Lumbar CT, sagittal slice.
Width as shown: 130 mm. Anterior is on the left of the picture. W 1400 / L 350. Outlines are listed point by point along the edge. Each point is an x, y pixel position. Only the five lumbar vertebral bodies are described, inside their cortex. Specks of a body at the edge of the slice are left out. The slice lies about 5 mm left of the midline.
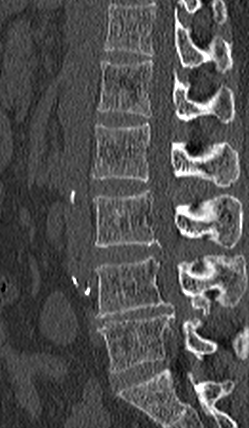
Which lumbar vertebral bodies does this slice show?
L1, L2, L3, L4 and L5.
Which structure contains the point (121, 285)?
The L4 vertebral body.
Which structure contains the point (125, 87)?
The L1 vertebral body.
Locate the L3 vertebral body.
Outline 145,194 150,194 150,211 141,220 150,227 152,242 100,245 97,198 139,198.
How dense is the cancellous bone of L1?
The cancellous bone of L1 measures about 70 HU.